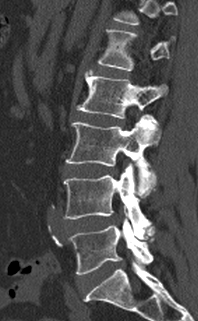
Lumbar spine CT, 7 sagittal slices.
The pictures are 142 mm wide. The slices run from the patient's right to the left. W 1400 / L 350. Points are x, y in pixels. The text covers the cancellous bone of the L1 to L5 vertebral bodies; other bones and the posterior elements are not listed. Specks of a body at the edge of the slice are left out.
Image 1, 12 mm right of the midline: L1 body at (116, 57); L2 body at (109, 96); L3 body at (95, 144); L4 body at (86, 196); L5 body at (93, 248).
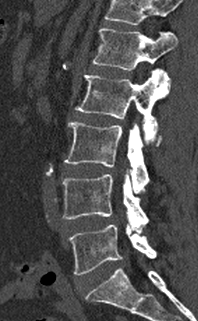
Image 2, 8 mm right of the midline: L1 body at (119, 49); L2 body at (104, 96); L3 body at (92, 144); L4 body at (83, 196); L5 body at (91, 248).
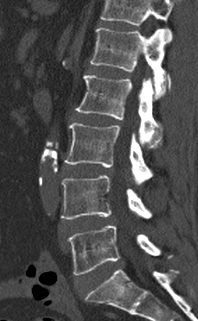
Image 3, 4 mm right of the midline: L1 body at (115, 49); L2 body at (104, 96); L3 body at (91, 144); L4 body at (81, 196); L5 body at (90, 248).
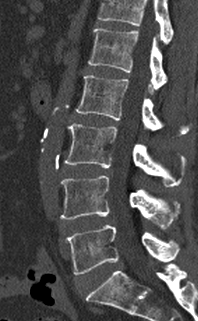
Image 4, near the midline: L1 body at (112, 48); L2 body at (102, 96); L3 body at (87, 141); L4 body at (83, 196); L5 body at (90, 248).
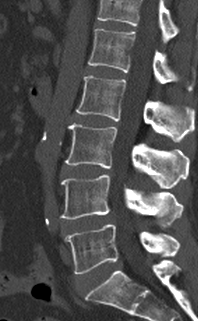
Image 5, 4 mm left of the midline: L1 body at (110, 46); L2 body at (101, 97); L3 body at (90, 146); L4 body at (84, 196); L5 body at (90, 248).
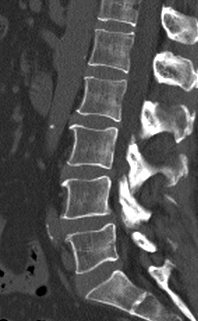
Image 6, 8 mm left of the midline: L1 body at (111, 48); L2 body at (102, 98); L3 body at (92, 147); L4 body at (86, 197); L5 body at (91, 247).
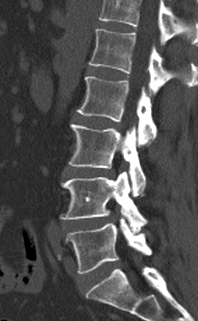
Image 7, 12 mm left of the midline: L1 body at (113, 49); L2 body at (105, 98); L3 body at (96, 147); L4 body at (89, 195); L5 body at (93, 247).
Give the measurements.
Summary: Trabecular attenuation: 160 HU at L1, 150 HU at L2, 140 HU at L3, 140 HU at L4 and 150 HU at L5. The angle between the upper endplate of L1 and the lower endplate of L5 is about 35°. Heights of L2 within the cortex: about 27 mm anterior, 24 mm central, 27 mm posterior. Heights of L3 within the cortex: about 28 mm anterior, 24 mm central, 27 mm posterior.